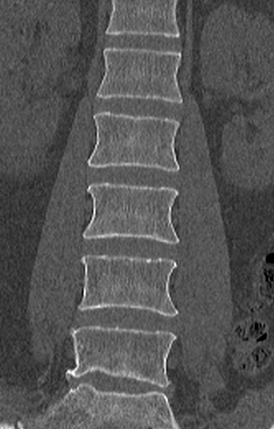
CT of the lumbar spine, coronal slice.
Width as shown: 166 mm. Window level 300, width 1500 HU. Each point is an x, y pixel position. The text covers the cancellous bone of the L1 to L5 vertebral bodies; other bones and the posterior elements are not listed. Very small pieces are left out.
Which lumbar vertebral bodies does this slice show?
L1, L2, L3, L4 and L5.
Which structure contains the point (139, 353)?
The body of L5.
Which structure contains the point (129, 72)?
The body of L1.
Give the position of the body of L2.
(122, 140).
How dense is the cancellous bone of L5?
Trabecular attenuation at L5 is about 130 HU.